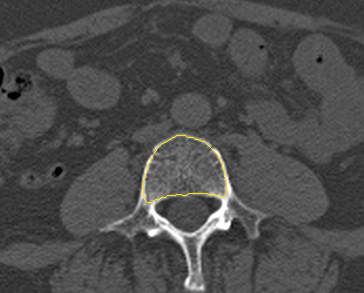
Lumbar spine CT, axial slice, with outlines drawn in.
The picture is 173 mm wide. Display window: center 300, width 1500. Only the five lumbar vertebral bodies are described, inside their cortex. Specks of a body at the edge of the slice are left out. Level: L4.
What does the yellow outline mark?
The L4 vertebral body. Trabecular attenuation at L4 is about 130 HU.